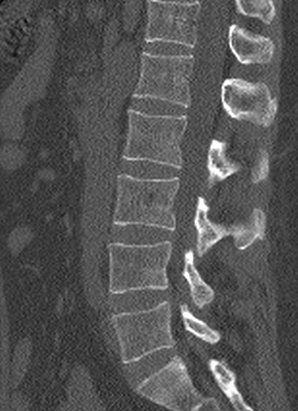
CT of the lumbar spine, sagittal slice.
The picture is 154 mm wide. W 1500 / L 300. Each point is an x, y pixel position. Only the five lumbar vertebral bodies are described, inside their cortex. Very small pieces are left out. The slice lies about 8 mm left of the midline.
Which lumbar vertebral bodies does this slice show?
L1, L2, L3, L4 and L5.
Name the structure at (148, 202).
The L3 vertebral body.
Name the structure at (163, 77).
The L1 vertebral body.
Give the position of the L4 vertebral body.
(132, 267).
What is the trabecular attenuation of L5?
The cancellous bone of L5 measures about 120 HU.